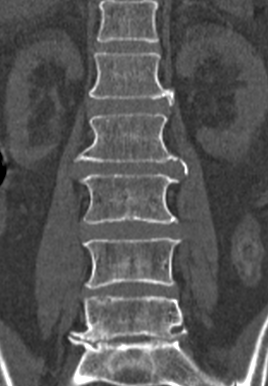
Lumbar CT, coronal slice.
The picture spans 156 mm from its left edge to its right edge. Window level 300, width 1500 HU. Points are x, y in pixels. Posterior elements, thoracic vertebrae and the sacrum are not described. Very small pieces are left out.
Lumbar vertebral bodies on this slice: L1, L2, L3, L4 and L5.
The L1 body is at (120, 76).
L2 body: (120, 138).
The L3 body is at (113, 197).
L4 body: (129, 260).
The L5 body is at (131, 316).